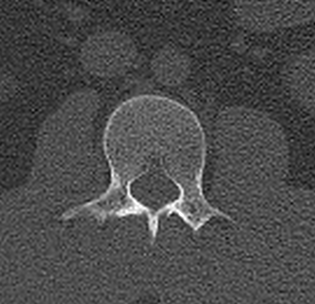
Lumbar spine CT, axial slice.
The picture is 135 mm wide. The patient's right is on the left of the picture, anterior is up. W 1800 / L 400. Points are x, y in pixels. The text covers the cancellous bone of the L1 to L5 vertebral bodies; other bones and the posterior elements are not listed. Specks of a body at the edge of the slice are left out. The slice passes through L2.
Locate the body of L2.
(144, 132).
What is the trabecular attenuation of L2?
Trabecular attenuation at L2 is about 170 HU.